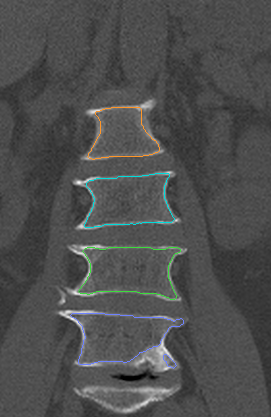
Lumbar spine CT, coronal slice, with regions outlined in color.
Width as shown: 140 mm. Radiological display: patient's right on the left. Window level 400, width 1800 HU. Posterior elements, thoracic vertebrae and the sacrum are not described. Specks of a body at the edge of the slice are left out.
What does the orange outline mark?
The cancellous bone of the body of L2. Trabecular attenuation at L2 is about 100 HU.
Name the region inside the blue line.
The body of L5. Trabecular attenuation at L5 is about 100 HU.
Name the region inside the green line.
The cancellous bone of the body of L4. The cancellous bone of L4 measures about 80 HU.
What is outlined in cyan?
The cancellous bone of the body of L3. Mean attenuation inside L3: about 70 HU.